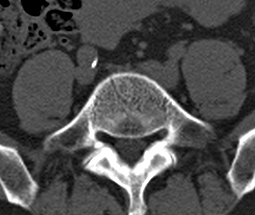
CT of the lumbar spine, 5 axial slices.
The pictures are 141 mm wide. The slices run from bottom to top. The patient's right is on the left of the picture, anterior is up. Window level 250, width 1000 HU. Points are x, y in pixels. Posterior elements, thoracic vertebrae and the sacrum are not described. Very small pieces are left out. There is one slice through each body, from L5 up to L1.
Image 1, axial: body of L5 at (131, 105).
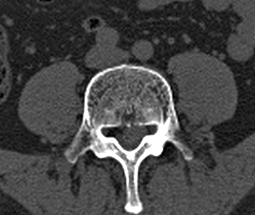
Image 2, axial: body of L4 at (117, 91).
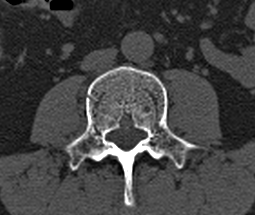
Image 3, axial: body of L3 at (141, 94).
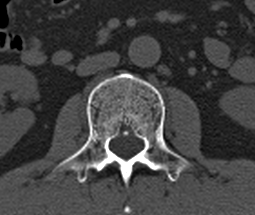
Image 4, axial: body of L2 at (124, 99).
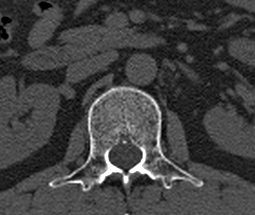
Image 5, axial: body of L1 at (123, 111).
- The cancellous bone measures about 140 HU at L1, 160 HU at L2, 130 HU at L3, 130 HU at L4 and 150 HU at L5.